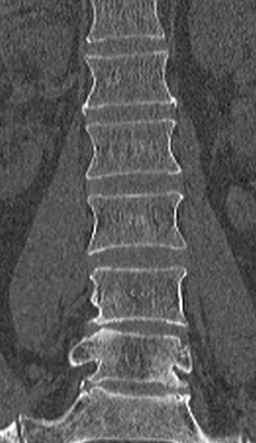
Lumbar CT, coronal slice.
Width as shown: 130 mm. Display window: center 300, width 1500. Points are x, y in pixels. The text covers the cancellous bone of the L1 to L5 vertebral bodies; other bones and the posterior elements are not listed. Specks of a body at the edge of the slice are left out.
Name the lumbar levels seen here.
L1, L2, L3, L4 and L5.
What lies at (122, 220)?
The L3 vertebral body.
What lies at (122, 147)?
The L2 vertebral body.
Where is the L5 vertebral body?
(127, 357).
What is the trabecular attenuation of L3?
Mean attenuation inside L3: about 120 HU.